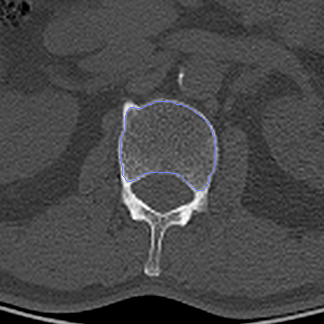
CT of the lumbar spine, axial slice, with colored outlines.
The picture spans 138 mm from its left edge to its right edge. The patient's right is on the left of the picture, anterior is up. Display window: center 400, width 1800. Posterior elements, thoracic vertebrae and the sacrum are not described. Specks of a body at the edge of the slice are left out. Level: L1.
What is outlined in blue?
The L1 vertebral body. Trabecular attenuation at L1 is about 110 HU.